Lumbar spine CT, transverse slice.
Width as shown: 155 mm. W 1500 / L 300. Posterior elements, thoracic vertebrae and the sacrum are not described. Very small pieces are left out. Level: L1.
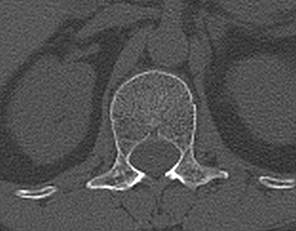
The slice cuts through the L1 vertebral body. Here it is about 43 mm across and 44 mm from front to back.